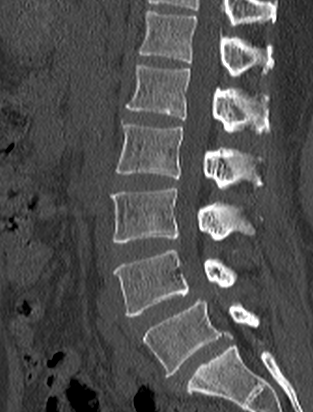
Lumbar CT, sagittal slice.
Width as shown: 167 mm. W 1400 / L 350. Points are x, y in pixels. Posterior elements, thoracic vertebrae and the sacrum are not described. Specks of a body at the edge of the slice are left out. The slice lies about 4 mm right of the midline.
The slice shows the L1, L2, L3, L4 and L5 vertebral bodies. The cancellous bone measures about 200 HU at L1, 210 HU at L2, 200 HU at L3, 180 HU at L4 and 240 HU at L5. Inside its endplates, L4 is about 26 mm high at the front, 21 mm centrally and 22 mm at the back.
{"body of L1": "(158, 89)", "body of L2": "(146, 149)", "body of L3": "(139, 215)", "body of L4": "(144, 282)", "body of L5": "(173, 340)"}